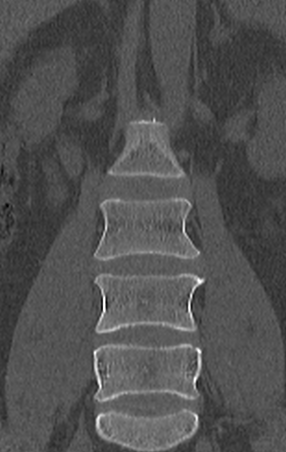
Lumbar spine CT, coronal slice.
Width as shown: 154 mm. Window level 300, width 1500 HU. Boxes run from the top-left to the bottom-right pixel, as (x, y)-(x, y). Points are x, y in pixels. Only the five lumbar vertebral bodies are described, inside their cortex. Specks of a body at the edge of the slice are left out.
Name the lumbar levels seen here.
L2, L3, L4 and L5.
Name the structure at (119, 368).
The body of L5.
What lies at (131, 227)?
The body of L3.
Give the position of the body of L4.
Box (98, 275)-(197, 331).
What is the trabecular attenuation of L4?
Trabecular attenuation at L4 is about 120 HU.